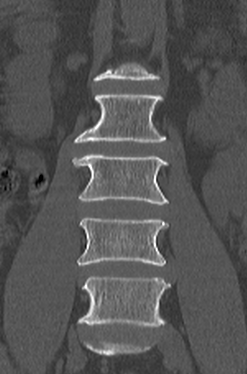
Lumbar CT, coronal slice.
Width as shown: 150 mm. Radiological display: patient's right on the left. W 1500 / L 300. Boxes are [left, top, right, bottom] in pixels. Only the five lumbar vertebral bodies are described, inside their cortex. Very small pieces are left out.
{"L1 body": "box [116, 70, 146, 78]", "L2 body": "box [79, 97, 161, 142]", "L3 body": "box [76, 156, 164, 203]", "L4 body": "box [80, 220, 164, 265]", "L5 body": "box [86, 278, 164, 325]"}
The slice shows the L1, L2, L3, L4 and L5 vertebral bodies.